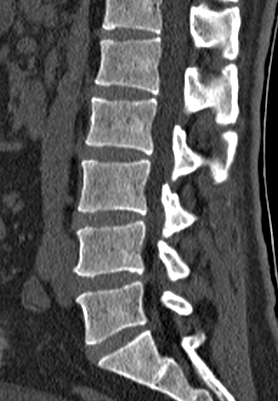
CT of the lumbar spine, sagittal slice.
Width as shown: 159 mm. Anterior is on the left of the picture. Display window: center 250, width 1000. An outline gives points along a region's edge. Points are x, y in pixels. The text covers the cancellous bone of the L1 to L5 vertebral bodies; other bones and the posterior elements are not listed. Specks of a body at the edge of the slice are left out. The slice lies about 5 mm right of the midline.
L1 body: outline 140,40 159,43 156,90 98,83 104,63 103,42.
L2 body: outline 95,99 108,103 153,101 154,113 147,128 150,150 89,145.
The L3 body is at outline 86,160 99,164 146,162 147,174 141,188 145,211 128,208 81,211.
Position of the L4 body: outline 135,223 143,225 138,250 140,271 118,269 89,276 77,271 82,260 81,230 114,229.
The L5 body is at outline 134,284 141,285 140,310 143,323 127,325 98,342 88,342 87,313 80,297 86,293 122,290.
Findings: The slice cuts through L1, L2, L3, L4 and L5. The cancellous bone measures about 260 HU at L1, 270 HU at L2, 260 HU at L3, 260 HU at L4 and 250 HU at L5. Lordosis from the top of L1 to the bottom of L5 measures about 20°. Heights of L2 within the cortex: about 26 mm anterior, 25 mm central, 28 mm posterior.